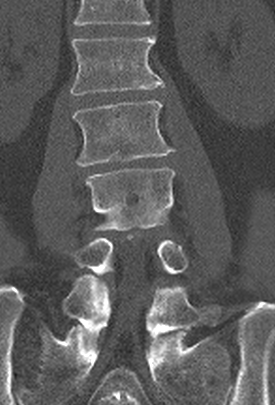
CT of the lumbar spine, coronal slice.
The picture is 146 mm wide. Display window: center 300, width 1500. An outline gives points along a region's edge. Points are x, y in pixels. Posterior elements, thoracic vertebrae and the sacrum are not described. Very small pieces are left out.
Findings: Lumbar vertebral bodies on this slice: L1, L2, L3 and L4.
The L1 body is at outline 115,38 151,40 145,63 157,85 74,94 80,72 74,42.
The L2 body is at outline 124,103 159,105 156,129 167,153 125,160 114,155 81,165 86,134 77,113.
L3 body, in 2 parts: outline 122,169 169,169 172,172 169,184 171,202 158,215 155,224 143,226 138,222 144,211 142,197 137,193 125,195 118,210 101,210 95,204 90,180; outline 120,219 123,219 127,225 122,228 115,227 114,223.
L4 body: outline 167,245 173,249 172,255 164,252.